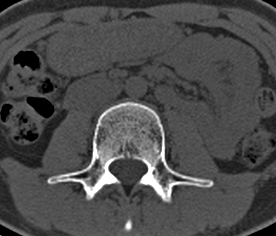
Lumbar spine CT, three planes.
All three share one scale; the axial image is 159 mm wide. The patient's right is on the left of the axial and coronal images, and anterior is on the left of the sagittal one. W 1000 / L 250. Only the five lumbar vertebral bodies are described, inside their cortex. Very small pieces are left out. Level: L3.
Image 1, axial: L3, about 180 HU.
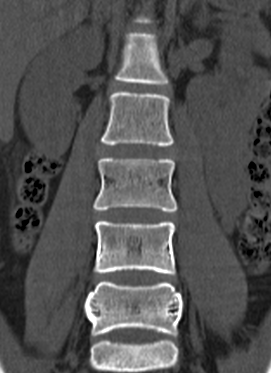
Image 2, coronal: L1, L2, L3, L4 and L5.
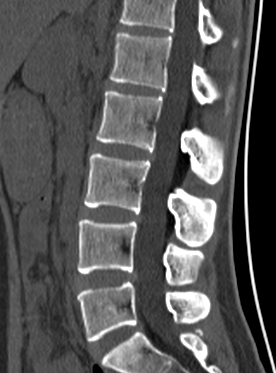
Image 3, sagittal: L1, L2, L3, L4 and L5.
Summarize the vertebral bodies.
Summary: The cancellous bone measures about 190 HU at L1, 200 HU at L2, 200 HU at L3, 200 HU at L4 and 240 HU at L5. The angle between the upper endplate of L1 and the lower endplate of L5 is about 25°. Inside its endplates, L4 is about 28 mm high at the front, 24 mm centrally and 26 mm at the back. Heights of L5 within the cortex: about 27 mm anterior, 21 mm central, 22 mm posterior.